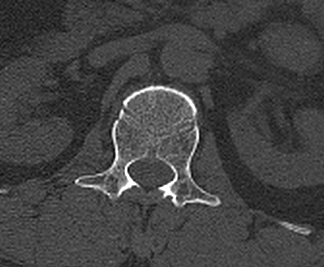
CT of the lumbar spine, axial slice.
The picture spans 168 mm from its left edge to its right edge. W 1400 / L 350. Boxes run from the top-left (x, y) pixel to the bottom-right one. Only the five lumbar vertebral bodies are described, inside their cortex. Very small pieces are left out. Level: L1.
The slice cuts through the L1 vertebral body. The cancellous bone of L1 covers about 13.3 cm² here. Mean attenuation inside L1: about 170 HU.
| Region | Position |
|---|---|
| L1 vertebral body | box (115, 89) to (197, 171) |